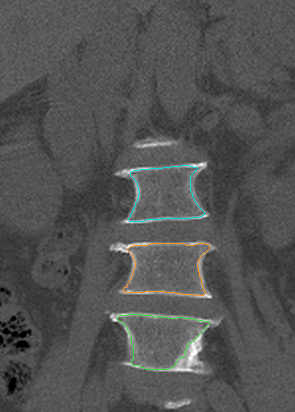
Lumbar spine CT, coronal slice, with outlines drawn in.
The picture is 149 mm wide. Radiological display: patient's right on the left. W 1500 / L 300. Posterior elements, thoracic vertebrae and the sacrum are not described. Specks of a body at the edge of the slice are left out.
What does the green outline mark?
The L5 body. Mean attenuation inside L5: about 130 HU.
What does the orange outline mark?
The cancellous bone of the L4 body.
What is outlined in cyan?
The L3 body.